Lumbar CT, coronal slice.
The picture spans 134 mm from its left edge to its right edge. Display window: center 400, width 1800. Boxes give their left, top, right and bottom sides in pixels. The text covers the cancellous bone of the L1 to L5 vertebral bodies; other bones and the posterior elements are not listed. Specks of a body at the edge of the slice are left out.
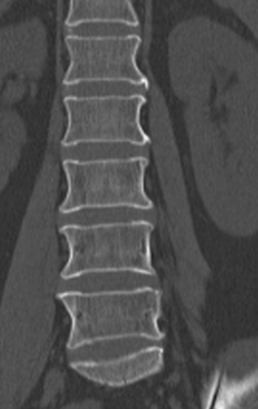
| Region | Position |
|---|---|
| body of L1 | box left=67, top=36, right=142, bottom=82 |
| body of L2 | box left=65, top=97, right=145, bottom=144 |
| body of L3 | box left=63, top=159, right=149, bottom=211 |
| body of L4 | box left=64, top=224, right=151, bottom=276 |
| body of L5 | box left=63, top=291, right=159, bottom=347 |
The slice cuts through L1, L2, L3, L4 and L5. Trabecular attenuation: 140 HU at L1, 140 HU at L2, 160 HU at L3, 140 HU at L4 and 140 HU at L5.